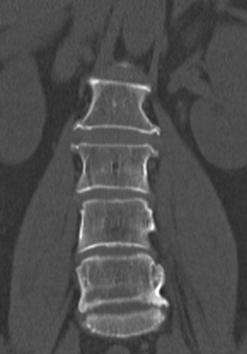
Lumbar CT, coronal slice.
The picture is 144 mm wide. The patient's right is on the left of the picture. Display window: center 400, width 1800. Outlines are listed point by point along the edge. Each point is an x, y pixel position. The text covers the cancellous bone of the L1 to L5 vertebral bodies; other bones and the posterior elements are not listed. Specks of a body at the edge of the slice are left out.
The slice shows the L2, L3, L4 and L5 vertebral bodies. Trabecular attenuation: 110 HU at L2, 150 HU at L3, 120 HU at L4 and 150 HU at L5.
{"body of L2": "outline 100,82 141,88 143,93 139,106 152,130 117,126 83,127 82,123 95,103", "body of L3": "outline 80,145 149,147 151,153 143,164 146,191 114,186 80,189 85,174, except outline 112,164 119,164 119,170 113,170 111,168", "body of L4": "outline 134,200 142,201 150,213 150,228 143,236 145,245 100,243 82,248 87,203", "body of L5": "outline 139,257 149,258 159,271 159,285 150,297 101,300 82,308 84,287 78,270 85,261"}